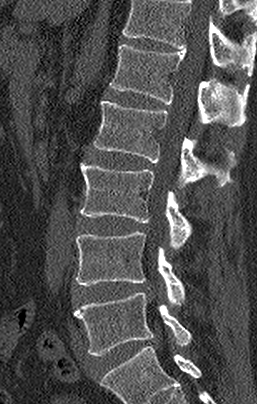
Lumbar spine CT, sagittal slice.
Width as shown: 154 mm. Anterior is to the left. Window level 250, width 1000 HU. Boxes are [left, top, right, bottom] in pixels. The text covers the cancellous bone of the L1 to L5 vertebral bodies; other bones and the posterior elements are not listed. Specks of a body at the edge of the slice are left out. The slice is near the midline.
- The slice shows the L1, L2, L3, L4 and L5 vertebral bodies.
- The angle between the upper endplate of L1 and the lower endplate of L5 is about 30°.
- Inside its endplates, L4 is about 28 mm high at the front, 24 mm centrally and 28 mm at the back.
Position of the L1 vertebral body: box [111, 46, 180, 101].
The L2 vertebral body is at box [96, 103, 165, 160].
The L3 vertebral body is at box [83, 166, 151, 221].
Position of the L4 vertebral body: box [78, 235, 143, 285].
The L5 vertebral body is at box [81, 295, 151, 354].